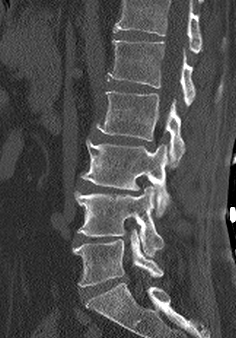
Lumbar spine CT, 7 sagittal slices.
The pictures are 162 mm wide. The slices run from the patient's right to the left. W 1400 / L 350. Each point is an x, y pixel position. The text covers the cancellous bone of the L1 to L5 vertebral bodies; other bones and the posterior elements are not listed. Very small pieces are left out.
Image 1, 12 mm right of the midline: body of L1 at (135, 61); body of L2 at (134, 115); body of L3 at (113, 165); body of L4 at (106, 215); body of L5 at (103, 261).
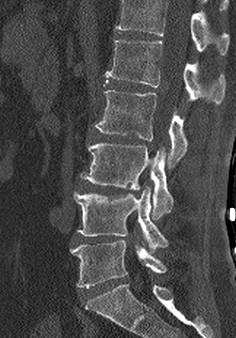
Image 2, 8 mm right of the midline: body of L1 at (136, 61); body of L2 at (127, 112); body of L3 at (114, 165); body of L4 at (108, 216); body of L5 at (99, 262).
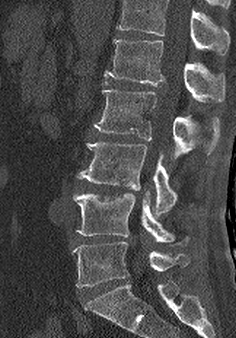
Image 3, 4 mm right of the midline: body of L1 at (137, 61); body of L2 at (123, 115); body of L3 at (119, 164); body of L4 at (109, 217); body of L5 at (97, 263).
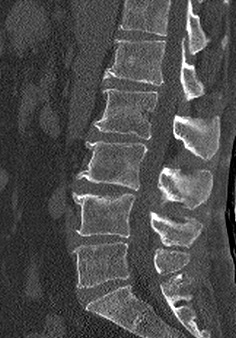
Image 4, near the midline: body of L1 at (135, 60); body of L2 at (125, 114); body of L3 at (113, 162); body of L4 at (98, 216); body of L5 at (96, 264).
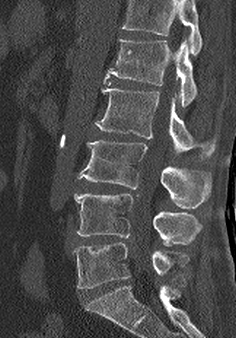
Image 5, 4 mm left of the midline: body of L1 at (143, 61); body of L2 at (130, 112); body of L3 at (111, 162); body of L4 at (98, 214); body of L5 at (97, 266).
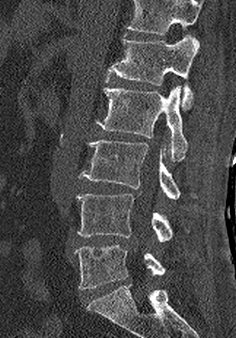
Image 6, 8 mm left of the midline: body of L1 at (149, 60); body of L2 at (131, 111); body of L3 at (117, 162); body of L4 at (100, 214); body of L5 at (107, 264).
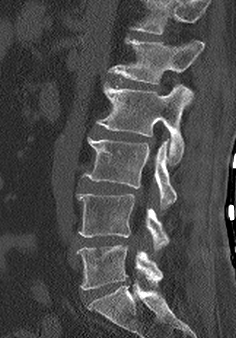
Image 7, 12 mm left of the midline: body of L1 at (146, 74); body of L2 at (136, 111); body of L3 at (120, 162); body of L4 at (103, 215); body of L5 at (104, 265).
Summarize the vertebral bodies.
- Trabecular attenuation: 150 HU at L1, 160 HU at L2, 150 HU at L3, 140 HU at L4 and 170 HU at L5.
- Lordosis from the top of L1 to the bottom of L5 measures about 20°.
- Inside its endplates, L3 is about 28 mm high at the front, 27 mm centrally and 31 mm at the back.
- Inside its endplates, L5 is about 28 mm high at the front, 23 mm centrally and 24 mm at the back.